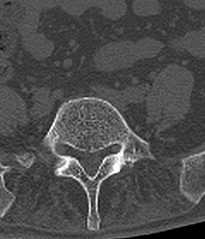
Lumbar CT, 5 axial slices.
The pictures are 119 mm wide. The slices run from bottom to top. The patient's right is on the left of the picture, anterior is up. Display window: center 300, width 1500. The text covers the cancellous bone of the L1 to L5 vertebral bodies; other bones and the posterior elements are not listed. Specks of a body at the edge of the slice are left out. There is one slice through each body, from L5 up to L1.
Image 1, axial: L5, about 100 HU.
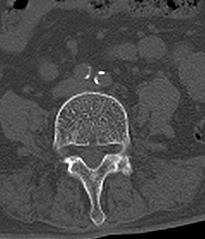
Image 2, axial: L4, about 90 HU.
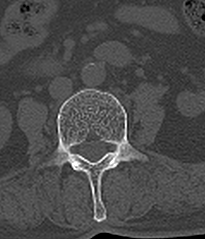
Image 3, axial: L3, about 90 HU.
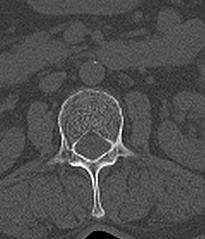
Image 4, axial: L2, about 90 HU.
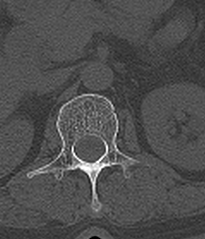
Image 5, axial: L1, about 100 HU.
Summary: The cancellous bone measures about 120 HU at L1, 110 HU at L2, 100 HU at L3, 100 HU at L4 and 110 HU at L5.